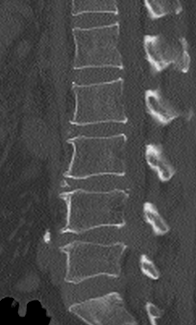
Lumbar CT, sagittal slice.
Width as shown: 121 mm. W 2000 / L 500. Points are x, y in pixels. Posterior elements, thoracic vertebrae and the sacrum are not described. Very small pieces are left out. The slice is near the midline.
The slice shows the L1, L2, L3, L4 and L5 vertebral bodies. Trabecular attenuation: 140 HU at L1, 140 HU at L2, 90 HU at L3, 90 HU at L4 and 110 HU at L5.
Body of L1: (96, 47).
Position of the body of L2: (95, 103).
Position of the body of L3: (94, 155).
Position of the body of L4: (88, 209).
Position of the body of L5: (85, 260).